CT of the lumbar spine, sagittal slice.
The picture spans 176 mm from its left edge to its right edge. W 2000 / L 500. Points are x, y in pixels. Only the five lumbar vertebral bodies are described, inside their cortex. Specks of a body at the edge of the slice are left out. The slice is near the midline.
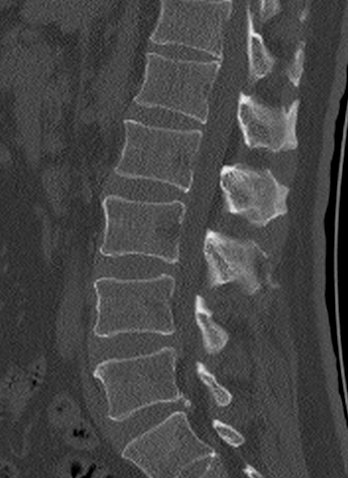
The L1 body is at (175, 85).
The L2 body is at (150, 152).
Position of the L3 body: (132, 227).
L4 body: (124, 305).
L5 body: (130, 383).
Lumbar vertebral bodies on this slice: L1, L2, L3, L4 and L5. Heights of L3 within the cortex: about 29 mm anterior, 25 mm central, 30 mm posterior.